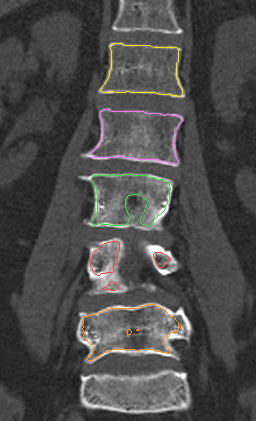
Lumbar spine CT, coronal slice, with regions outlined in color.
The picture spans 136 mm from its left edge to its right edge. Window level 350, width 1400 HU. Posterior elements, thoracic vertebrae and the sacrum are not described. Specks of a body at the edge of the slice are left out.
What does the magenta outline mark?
The L2 vertebral body. Mean attenuation inside L2: about 190 HU.
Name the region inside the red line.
The cancellous bone of the L4 vertebral body.
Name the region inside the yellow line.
The L1 vertebral body. The cancellous bone of L1 measures about 150 HU.
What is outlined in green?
The L3 vertebral body. Mean attenuation inside L3: about 250 HU.
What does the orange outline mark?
The L5 vertebral body. The cancellous bone of L5 measures about 310 HU.